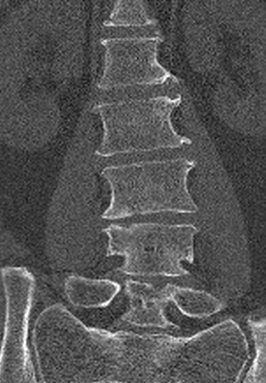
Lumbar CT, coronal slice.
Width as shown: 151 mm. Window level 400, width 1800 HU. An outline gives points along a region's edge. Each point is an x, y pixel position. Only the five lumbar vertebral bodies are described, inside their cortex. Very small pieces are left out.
- The slice cuts through L1, L2, L3, L4 and L5.
- The coronal angle between L2 and L5 is about 14°.
Position of the L1 body: outline 115,38 154,40 155,62 165,74 162,80 149,84 102,88 100,83 107,72 109,55 107,40.
Position of the L2 body: outline 158,98 176,101 167,115 169,125 177,137 188,142 168,148 100,153 107,128 97,107.
L3 body: outline 177,160 191,163 185,175 185,187 195,211 169,209 150,213 126,213 114,218 106,216 114,202 114,188 105,175 107,169 132,163.
The L4 body is at outline 139,225 194,229 190,256 178,260 181,274 144,276 125,271 130,257 112,251 109,230, except outline 148,241 156,243 156,253 149,256 141,251 142,245.
L5 body, in 2 parts: outline 140,308 147,309 149,311 152,309 156,313 158,313 165,323 156,325 140,325 134,322 129,322 126,319 128,315 134,313; outline 130,283 144,283 154,290 164,290 168,286 182,288 198,295 199,302 191,306 181,306 171,296 166,296 159,299 153,297 150,301 145,301 141,296 133,291.